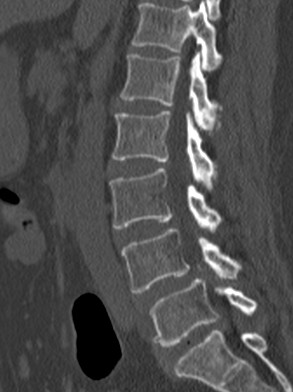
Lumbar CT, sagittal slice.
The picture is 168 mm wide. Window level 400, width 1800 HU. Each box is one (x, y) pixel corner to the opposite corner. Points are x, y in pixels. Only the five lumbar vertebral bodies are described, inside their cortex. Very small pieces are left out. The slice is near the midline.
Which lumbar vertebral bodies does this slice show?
L1, L2, L3, L4 and L5.
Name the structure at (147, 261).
The body of L4.
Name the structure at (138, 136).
The body of L2.
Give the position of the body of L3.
Box (111, 172) to (169, 228).
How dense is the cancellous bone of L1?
The cancellous bone of L1 measures about 140 HU.
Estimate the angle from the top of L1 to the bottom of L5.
The angle between the upper endplate of L1 and the lower endplate of L5 is about 40°.